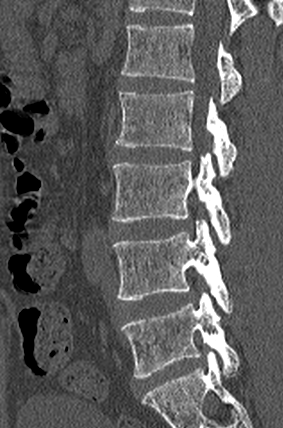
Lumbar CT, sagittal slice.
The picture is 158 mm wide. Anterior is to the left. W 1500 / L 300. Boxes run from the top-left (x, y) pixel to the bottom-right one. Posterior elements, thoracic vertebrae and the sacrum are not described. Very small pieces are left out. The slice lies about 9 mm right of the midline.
The L1 body is at box (123, 26) to (192, 80).
The L2 body is at box (118, 92) to (191, 150).
Position of the L3 body: box (113, 162) to (189, 220).
The L4 body is at box (118, 234) to (191, 300).
The L5 body is at box (123, 305) to (197, 377).
Findings: The slice cuts through L1, L2, L3, L4 and L5. Trabecular attenuation: 190 HU at L1, 180 HU at L2, 180 HU at L3, 180 HU at L4 and 170 HU at L5.